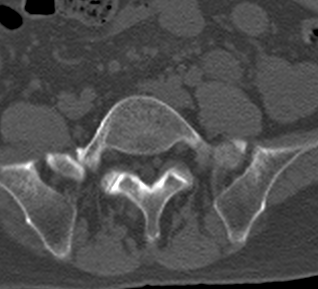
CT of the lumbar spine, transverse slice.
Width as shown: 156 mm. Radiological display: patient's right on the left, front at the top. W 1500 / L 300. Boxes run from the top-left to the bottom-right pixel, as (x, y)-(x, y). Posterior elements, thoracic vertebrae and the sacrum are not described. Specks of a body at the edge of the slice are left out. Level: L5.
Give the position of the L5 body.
Box (88, 98)-(192, 154).
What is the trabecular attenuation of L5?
Trabecular attenuation at L5 is about 130 HU.